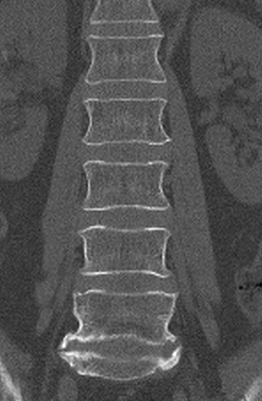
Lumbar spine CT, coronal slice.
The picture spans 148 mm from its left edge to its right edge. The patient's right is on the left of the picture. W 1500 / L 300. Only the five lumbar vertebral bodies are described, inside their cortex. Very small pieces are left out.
- Lumbar vertebral bodies on this slice: L1, L2, L3, L4 and L5.
- The cancellous bone measures about 90 HU at L1, 90 HU at L2, 80 HU at L3, 80 HU at L4 and 90 HU at L5.